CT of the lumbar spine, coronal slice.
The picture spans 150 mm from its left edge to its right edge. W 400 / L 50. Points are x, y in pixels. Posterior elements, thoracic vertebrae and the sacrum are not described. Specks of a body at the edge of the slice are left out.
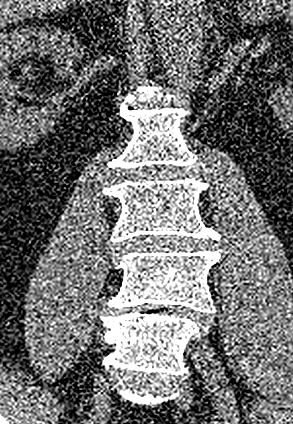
L2 vertebral body: (157, 141).
Position of the L3 vertebral body: (154, 207).
L4 vertebral body: (181, 278).
The L5 vertebral body is at (153, 343).
The slice cuts through L2, L3, L4 and L5. The cancellous bone measures about 170 HU at L2, 140 HU at L3, 180 HU at L4 and 210 HU at L5.